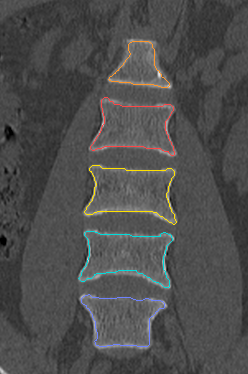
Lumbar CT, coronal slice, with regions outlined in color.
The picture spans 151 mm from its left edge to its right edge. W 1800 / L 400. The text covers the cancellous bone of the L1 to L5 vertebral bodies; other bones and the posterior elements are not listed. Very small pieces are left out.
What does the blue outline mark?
The cancellous bone of the body of L5. Mean attenuation inside L5: about 160 HU.
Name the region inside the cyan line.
The cancellous bone of the body of L4. The cancellous bone of L4 measures about 160 HU.
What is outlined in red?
The body of L2. Mean attenuation inside L2: about 160 HU.
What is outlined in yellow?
The cancellous bone of the body of L3. The cancellous bone of L3 measures about 160 HU.
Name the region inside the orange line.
The body of L1. Mean attenuation inside L1: about 180 HU.